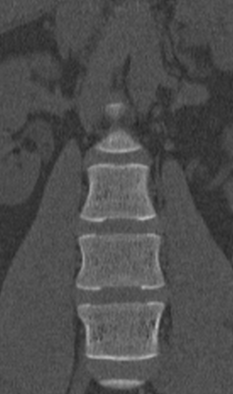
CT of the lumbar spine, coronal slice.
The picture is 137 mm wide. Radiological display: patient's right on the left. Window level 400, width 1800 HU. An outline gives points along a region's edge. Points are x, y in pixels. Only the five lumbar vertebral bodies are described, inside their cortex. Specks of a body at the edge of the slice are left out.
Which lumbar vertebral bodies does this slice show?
L2, L3, L4 and L5.
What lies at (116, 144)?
The body of L2.
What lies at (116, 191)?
The body of L3.
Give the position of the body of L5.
Outline (152, 303) (161, 305) (150, 347) (152, 355) (137, 359) (90, 354) (82, 307).
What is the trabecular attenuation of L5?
Trabecular attenuation at L5 is about 180 HU.